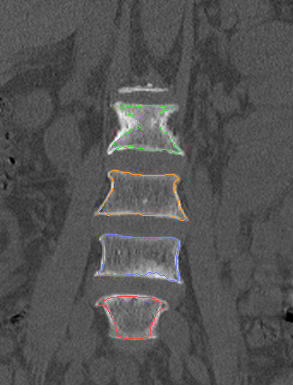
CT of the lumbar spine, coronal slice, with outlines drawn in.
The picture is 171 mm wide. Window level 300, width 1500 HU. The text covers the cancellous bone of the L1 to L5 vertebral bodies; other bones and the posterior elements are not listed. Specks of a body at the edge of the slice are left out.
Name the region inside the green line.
The L2 body.
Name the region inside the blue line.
The L4 body. Mean attenuation inside L4: about 140 HU.
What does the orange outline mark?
The L3 body.
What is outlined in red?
The L5 body.